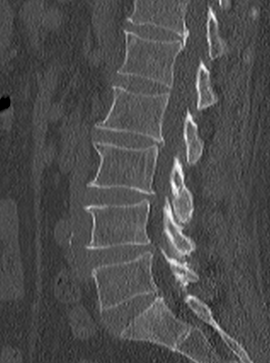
CT of the lumbar spine, sagittal slice.
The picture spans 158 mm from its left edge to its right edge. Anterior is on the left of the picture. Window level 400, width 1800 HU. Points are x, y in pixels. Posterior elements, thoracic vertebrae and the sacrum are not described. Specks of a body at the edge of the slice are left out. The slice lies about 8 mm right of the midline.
- Lumbar vertebral bodies on this slice: L1, L2, L3, L4 and L5.
- Trabecular attenuation: 90 HU at L1, 100 HU at L2, 110 HU at L3, 110 HU at L4 and 90 HU at L5.
Position of the body of L1: (153, 60).
The body of L2 is at (137, 114).
Body of L3: (130, 167).
The body of L4 is at (114, 224).
The body of L5 is at (117, 282).